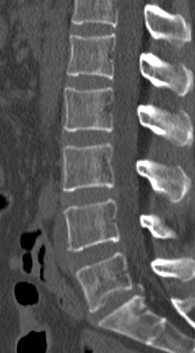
Lumbar CT, sagittal slice.
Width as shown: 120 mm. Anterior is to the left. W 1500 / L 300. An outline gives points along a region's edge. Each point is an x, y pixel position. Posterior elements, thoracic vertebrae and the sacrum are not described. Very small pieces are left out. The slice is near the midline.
{"L1 vertebral body": "outline 73,36 81,39 114,37 112,51 106,55 112,63 111,76 99,73 70,75", "L2 vertebral body": "outline 67,89 78,92 110,89 110,101 102,110 110,115 111,128 67,130", "L3 vertebral body": "outline 96,146 111,148 107,164 112,173 112,184 66,190 65,148 80,149", "L4 vertebral body": "outline 110,202 114,203 114,217 110,221 117,238 96,241 72,251 66,211", "L5 vertebral body": "outline 120,255 124,260 124,271 130,287 107,293 99,306 91,310 83,283 78,277 80,270"}
Lumbar vertebral bodies on this slice: L1, L2, L3, L4 and L5. The cancellous bone measures about 160 HU at L1, 180 HU at L2, 160 HU at L3, 160 HU at L4 and 140 HU at L5.